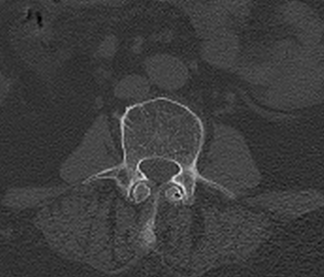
CT of the lumbar spine, transverse slice.
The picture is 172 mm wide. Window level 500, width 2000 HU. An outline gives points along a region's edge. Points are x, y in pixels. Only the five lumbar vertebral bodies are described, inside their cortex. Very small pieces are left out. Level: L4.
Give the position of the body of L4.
Outline (157, 98) (184, 107) (202, 126) (202, 146) (189, 167) (162, 157) (146, 158) (135, 165) (125, 160) (124, 117) (130, 110).
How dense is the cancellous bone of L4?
Trabecular attenuation at L4 is about 60 HU.